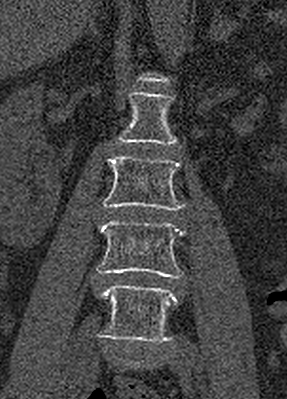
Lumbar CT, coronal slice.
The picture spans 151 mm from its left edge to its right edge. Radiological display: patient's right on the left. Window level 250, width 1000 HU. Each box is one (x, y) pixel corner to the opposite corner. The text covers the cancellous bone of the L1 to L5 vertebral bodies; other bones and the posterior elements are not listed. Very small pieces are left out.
Lumbar vertebral bodies on this slice: L2, L3, L4 and L5. The cancellous bone measures about 70 HU at L2, 80 HU at L3, 110 HU at L4 and 80 HU at L5.
L2 body: box (125, 94) to (170, 144).
The L3 body is at box (106, 159) to (178, 208).
Position of the L4 body: box (98, 223) to (180, 277).
L5 body: box (104, 288) to (172, 341).